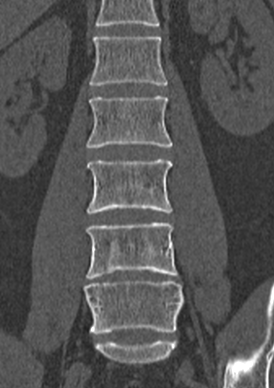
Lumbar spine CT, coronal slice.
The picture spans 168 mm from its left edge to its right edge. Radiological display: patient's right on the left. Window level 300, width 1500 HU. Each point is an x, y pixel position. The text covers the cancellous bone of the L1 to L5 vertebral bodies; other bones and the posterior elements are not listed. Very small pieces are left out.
Lumbar vertebral bodies on this slice: L1, L2, L3, L4 and L5.
Body of L1: (119, 59).
Position of the body of L2: (130, 119).
Position of the body of L3: (139, 184).
Body of L4: (112, 248).
The body of L5 is at (123, 304).